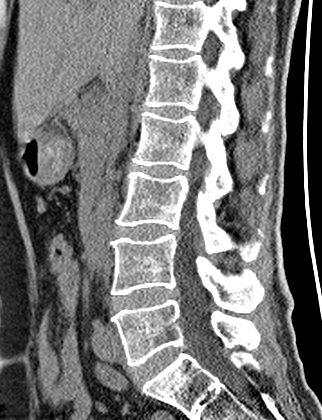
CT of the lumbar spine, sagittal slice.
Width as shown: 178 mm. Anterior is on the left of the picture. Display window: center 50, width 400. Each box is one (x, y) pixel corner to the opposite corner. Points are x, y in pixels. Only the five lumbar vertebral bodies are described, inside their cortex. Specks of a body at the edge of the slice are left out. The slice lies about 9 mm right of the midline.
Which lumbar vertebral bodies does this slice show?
L1, L2, L3, L4 and L5.
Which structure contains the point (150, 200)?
The L3 vertebral body.
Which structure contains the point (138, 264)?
The L4 vertebral body.
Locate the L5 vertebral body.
Box (117, 303) to (179, 363).
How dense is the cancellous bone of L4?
Trabecular attenuation at L4 is about 120 HU.